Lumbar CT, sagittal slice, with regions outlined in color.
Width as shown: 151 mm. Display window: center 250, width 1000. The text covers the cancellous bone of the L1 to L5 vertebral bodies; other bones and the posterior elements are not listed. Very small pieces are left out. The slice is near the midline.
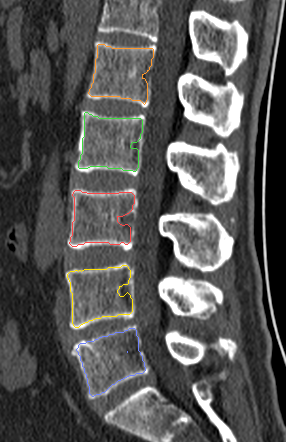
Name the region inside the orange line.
The cancellous bone of the body of L1.
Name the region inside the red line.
The cancellous bone of the body of L3. The cancellous bone of L3 measures about 120 HU.
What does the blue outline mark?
The body of L5.
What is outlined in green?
The cancellous bone of the body of L2.
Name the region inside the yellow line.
The body of L4.